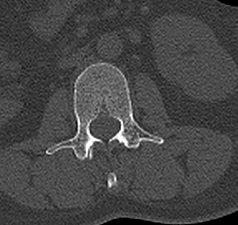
CT of the lumbar spine, three planes.
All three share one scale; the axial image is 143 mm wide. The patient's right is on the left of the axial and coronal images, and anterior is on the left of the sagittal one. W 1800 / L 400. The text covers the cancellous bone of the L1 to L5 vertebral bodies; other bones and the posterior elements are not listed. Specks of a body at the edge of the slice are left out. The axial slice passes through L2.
Image 1, axial: L2, about 210 HU.
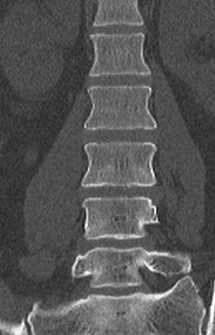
Image 2, coronal: L1, L2, L3, L4 and L5.
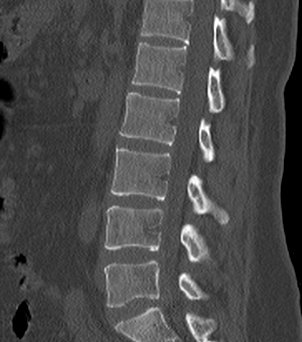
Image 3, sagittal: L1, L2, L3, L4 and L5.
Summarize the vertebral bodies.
Summary: The cancellous bone measures about 230 HU at L1, 220 HU at L2, 220 HU at L3, 220 HU at L4 and 240 HU at L5. The angle between the upper endplate of L1 and the lower endplate of L5 is about 20°. Heights of L2 within the cortex: about 27 mm anterior, 24 mm central, 26 mm posterior. Inside its endplates, L4 is about 24 mm high at the front, 21 mm centrally and 22 mm at the back.